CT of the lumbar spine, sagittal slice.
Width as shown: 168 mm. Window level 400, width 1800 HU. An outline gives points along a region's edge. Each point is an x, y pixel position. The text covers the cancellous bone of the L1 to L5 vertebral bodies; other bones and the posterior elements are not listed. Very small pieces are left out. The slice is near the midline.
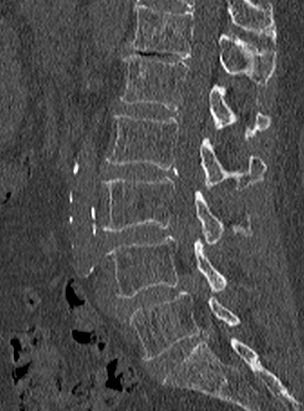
Lumbar vertebral bodies on this slice: L1, L2, L3, L4 and L5. Trabecular attenuation: 100 HU at L1, 70 HU at L2, 50 HU at L3, 70 HU at L4 and 90 HU at L5. Lordosis from the top of L1 to the bottom of L5 measures about 35°.
Position of the body of L1: outline 132,56 140,61 184,65 182,83 175,84 181,98 175,109 159,103 131,105 123,99 130,83 126,58.
Position of the body of L2: outline 119,117 173,121 173,139 163,143 172,153 170,167 154,162 110,162 119,141.
Position of the body of L3: outline 116,180 140,184 159,184 165,180 171,182 170,196 161,203 166,206 169,217 166,227 153,220 148,220 119,231 110,229 112,192 109,184.
The body of L4 is at outline 171,238 175,242 175,285 145,285 130,298 119,296 117,265 110,255 120,247 162,244.
Position of the body of L5: outline 183,294 190,297 191,317 199,333 196,336 182,336 160,354 147,358 146,346 131,322 133,317 147,305 165,305.